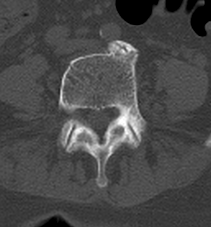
Lumbar spine CT, 5 transverse slices.
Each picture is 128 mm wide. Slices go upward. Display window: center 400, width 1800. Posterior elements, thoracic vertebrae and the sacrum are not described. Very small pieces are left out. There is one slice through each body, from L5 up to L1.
Image 1, axial: L5, about 100 HU.
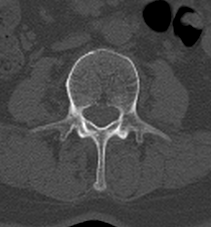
Image 2, axial: L4, about 100 HU.
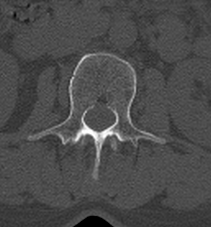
Image 3, axial: L3, about 80 HU.
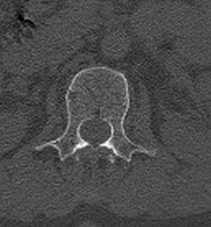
Image 4, axial: L2, about 100 HU.
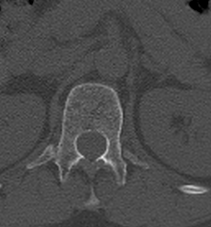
Image 5, axial: L1, about 100 HU.
Trabecular attenuation: 110 HU at L1, 100 HU at L2, 90 HU at L3, 100 HU at L4 and 100 HU at L5.